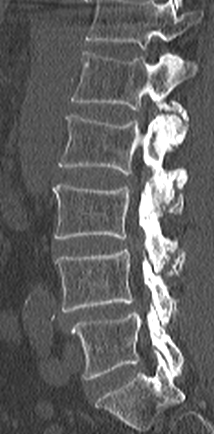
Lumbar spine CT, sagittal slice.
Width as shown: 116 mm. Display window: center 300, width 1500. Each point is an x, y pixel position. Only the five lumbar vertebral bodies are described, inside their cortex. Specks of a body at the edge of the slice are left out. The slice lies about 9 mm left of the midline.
The L1 vertebral body is at (104, 79).
The L2 vertebral body is at (91, 143).
L3 vertebral body: (81, 211).
The L4 vertebral body is at (86, 281).
L5 vertebral body: (108, 343).
- Lumbar vertebral bodies on this slice: L1, L2, L3, L4 and L5.
- The cancellous bone measures about 50 HU at L1, 70 HU at L2, 80 HU at L3, 100 HU at L4 and 100 HU at L5.